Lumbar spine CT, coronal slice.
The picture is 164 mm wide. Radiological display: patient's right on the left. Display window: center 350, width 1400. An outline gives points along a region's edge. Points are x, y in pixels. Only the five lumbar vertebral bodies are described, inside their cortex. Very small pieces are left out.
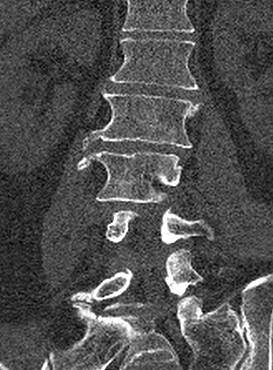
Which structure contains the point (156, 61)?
The L1 vertebral body.
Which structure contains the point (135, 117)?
The L2 vertebral body.
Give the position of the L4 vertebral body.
Outline 123,213 129,214 125,219 124,230 118,236 111,236 109,227 114,223 116,218.
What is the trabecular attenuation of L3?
Trabecular attenuation at L3 is about 220 HU.